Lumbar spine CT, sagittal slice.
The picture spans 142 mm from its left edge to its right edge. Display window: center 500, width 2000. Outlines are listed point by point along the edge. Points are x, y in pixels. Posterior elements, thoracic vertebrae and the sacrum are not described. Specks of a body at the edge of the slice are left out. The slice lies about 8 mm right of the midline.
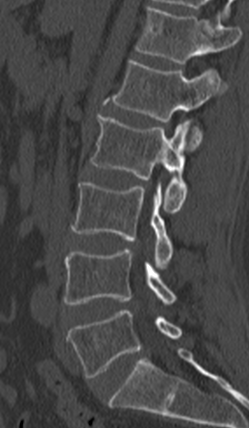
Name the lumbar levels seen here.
L1, L2, L3, L4 and L5.
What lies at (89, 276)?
The L4 vertebral body.
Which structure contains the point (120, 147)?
The L2 vertebral body.
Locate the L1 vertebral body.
Outline 131,64 151,71 178,71 187,84 180,103 166,120 116,103.
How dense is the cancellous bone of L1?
The cancellous bone of L1 measures about 110 HU.